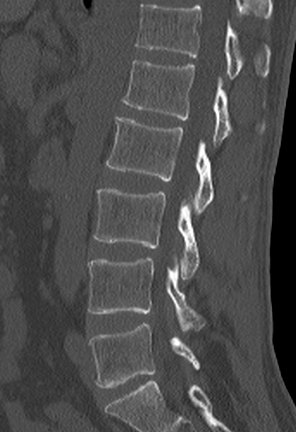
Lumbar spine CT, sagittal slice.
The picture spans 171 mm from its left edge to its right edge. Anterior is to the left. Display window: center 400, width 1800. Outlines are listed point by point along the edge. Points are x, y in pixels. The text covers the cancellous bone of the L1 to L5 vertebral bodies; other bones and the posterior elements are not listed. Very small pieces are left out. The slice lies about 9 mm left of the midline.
Position of the body of L1: outline (136, 62) (152, 67) (192, 67) (186, 119) (128, 104).
Position of the body of L2: outline (116, 119) (154, 129) (181, 130) (168, 180) (152, 172) (108, 165) (120, 131).
The body of L3 is at outline (106, 189) (119, 195) (162, 195) (163, 208) (154, 247) (145, 242) (133, 240) (113, 240) (108, 243) (96, 238) (100, 225) (100, 191).
Body of L4: outline (143, 260) (148, 260) (151, 266) (146, 310) (111, 308) (96, 313) (90, 309) (91, 265) (97, 261) (130, 265).
The body of L5 is at outline (144, 325) (150, 332) (148, 354) (153, 371) (127, 376) (108, 387) (100, 386) (101, 376) (93, 340) (109, 335) (130, 335).
The slice shows the L1, L2, L3, L4 and L5 vertebral bodies. Trabecular attenuation: 110 HU at L1, 110 HU at L2, 110 HU at L3, 80 HU at L4 and 100 HU at L5.